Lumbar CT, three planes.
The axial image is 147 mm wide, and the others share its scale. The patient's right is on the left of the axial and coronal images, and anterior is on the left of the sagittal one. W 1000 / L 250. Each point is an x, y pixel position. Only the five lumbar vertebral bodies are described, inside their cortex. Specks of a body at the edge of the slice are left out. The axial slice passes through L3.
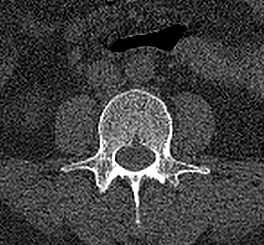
Image 1, axial: L3 body at (135, 114).
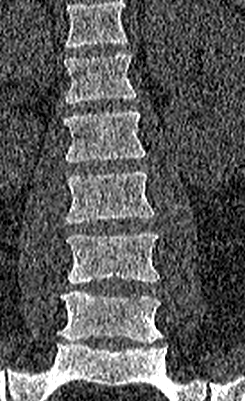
Image 2, coronal: L1 body at (94, 78); L2 body at (108, 136); L3 body at (96, 196); L4 body at (117, 255); L5 body at (89, 315).
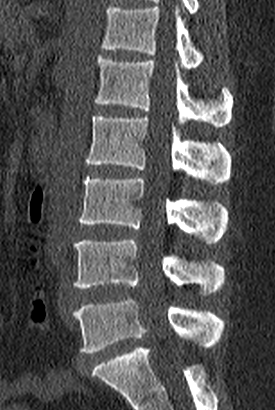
Image 3, sagittal: L1 body at (125, 82); L2 body at (114, 139); L3 body at (107, 201); L4 body at (99, 263); L5 body at (102, 323).
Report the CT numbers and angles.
The cancellous bone measures about 220 HU at L1, 240 HU at L2, 240 HU at L3, 240 HU at L4 and 270 HU at L5. The angle between the upper endplate of L1 and the lower endplate of L5 is about 15°. Heights of L1 within the cortex: about 23 mm anterior, 21 mm central, 26 mm posterior. Inside its endplates, L4 is about 25 mm high at the front, 22 mm centrally and 24 mm at the back.